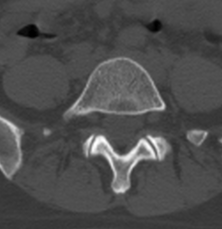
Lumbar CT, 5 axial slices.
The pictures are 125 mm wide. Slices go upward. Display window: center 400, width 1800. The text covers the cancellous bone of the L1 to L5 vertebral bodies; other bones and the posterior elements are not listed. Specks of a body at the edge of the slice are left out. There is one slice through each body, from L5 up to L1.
Image 1, axial: L5, about 210 HU.
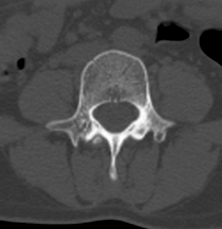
Image 2, axial: L4, about 220 HU.
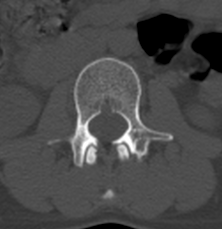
Image 3, axial: L3, about 190 HU.
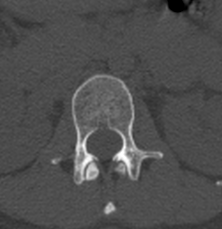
Image 4, axial: L2, about 190 HU.
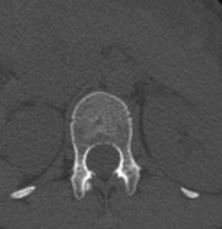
Image 5, axial: L1, about 190 HU.
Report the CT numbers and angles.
Trabecular attenuation: 200 HU at L1, 210 HU at L2, 220 HU at L3, 220 HU at L4 and 220 HU at L5.